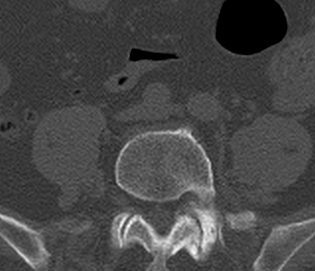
Lumbar CT, transverse slice.
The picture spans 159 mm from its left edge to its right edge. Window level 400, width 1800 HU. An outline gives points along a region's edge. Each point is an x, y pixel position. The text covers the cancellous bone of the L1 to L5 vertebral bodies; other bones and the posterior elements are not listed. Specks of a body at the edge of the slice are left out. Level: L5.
The L5 vertebral body is shown. It measures about 47 mm across and 33 mm from front to back on this slice. Mean attenuation inside L5: about 120 HU.
Position of the L5 body: outline 178,132 186,132 202,150 209,166 209,189 194,186 176,197 147,198 120,185 118,165 129,143 148,134.